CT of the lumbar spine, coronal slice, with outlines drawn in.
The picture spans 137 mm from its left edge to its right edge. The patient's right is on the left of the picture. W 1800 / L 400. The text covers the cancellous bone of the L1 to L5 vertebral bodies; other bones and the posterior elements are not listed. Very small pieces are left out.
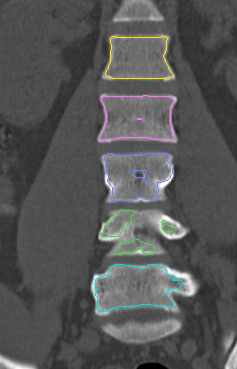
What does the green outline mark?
The cancellous bone of the L4 vertebral body.
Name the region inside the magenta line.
The L2 vertebral body.
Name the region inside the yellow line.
The L1 vertebral body. The cancellous bone of L1 measures about 270 HU.
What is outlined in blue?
The cancellous bone of the L3 vertebral body.
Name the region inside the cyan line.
The cancellous bone of the L5 vertebral body.